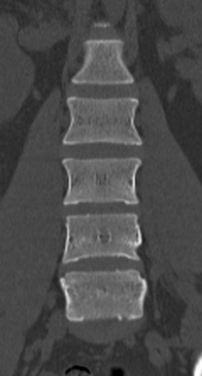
Lumbar spine CT, coronal slice.
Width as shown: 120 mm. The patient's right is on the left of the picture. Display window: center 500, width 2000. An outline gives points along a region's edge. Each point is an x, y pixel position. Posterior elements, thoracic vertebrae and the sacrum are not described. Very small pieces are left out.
Findings: The slice shows the L1, L2, L3, L4 and L5 vertebral bodies. The cancellous bone measures about 260 HU at L1, 260 HU at L2, 300 HU at L3, 330 HU at L4 and 320 HU at L5.
The L1 body is at outline 92,42 118,43 117,59 131,78 129,82 85,83 75,81 90,61 92,50 88,44.
L2 body: outline 72,98 136,101 133,125 141,142 66,142 73,122.
L3 body: outline 113,158 138,160 133,172 132,192 135,202 76,201 67,204 70,175 65,161.
Position of the L4 body: outline 111,214 135,216 139,242 132,250 136,257 84,255 66,262 68,219, leaving out outline 98,231 111,231 111,239 98,239.
Position of the L5 body: outline 132,271 138,273 144,286 140,317 125,312 70,317 70,297 64,281 68,275.